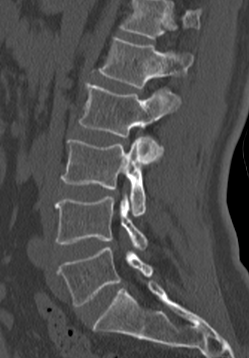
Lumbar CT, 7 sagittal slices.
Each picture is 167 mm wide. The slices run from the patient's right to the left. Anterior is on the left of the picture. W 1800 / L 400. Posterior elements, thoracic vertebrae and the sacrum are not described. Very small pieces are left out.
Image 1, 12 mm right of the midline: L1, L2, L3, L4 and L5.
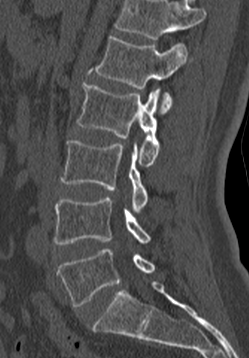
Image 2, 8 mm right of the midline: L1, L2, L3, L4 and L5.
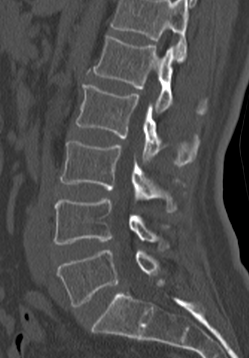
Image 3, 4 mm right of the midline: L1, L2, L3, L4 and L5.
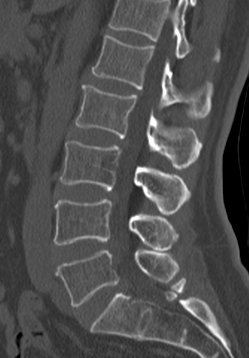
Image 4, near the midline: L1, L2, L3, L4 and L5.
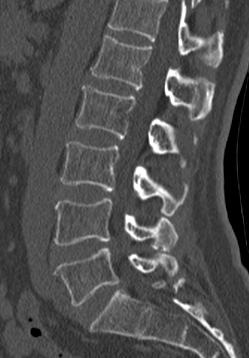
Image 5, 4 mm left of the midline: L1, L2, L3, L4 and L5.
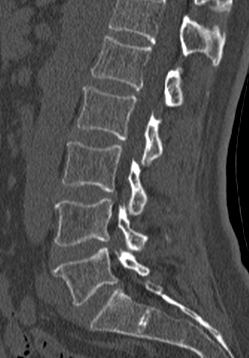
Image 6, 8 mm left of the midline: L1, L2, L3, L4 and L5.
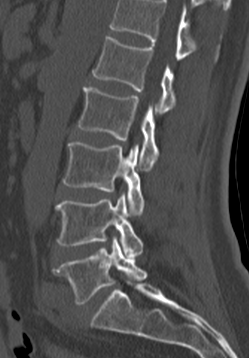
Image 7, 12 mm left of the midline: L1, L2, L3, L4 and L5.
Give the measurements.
Summary: Trabecular attenuation: 110 HU at L1, 100 HU at L2, 100 HU at L3, 90 HU at L4 and 100 HU at L5. The angle between the upper endplate of L1 and the lower endplate of L5 is about 45°. Inside its endplates, L4 is about 29 mm high at the front, 22 mm centrally and 25 mm at the back. Inside its endplates, L3 is about 28 mm high at the front, 22 mm centrally and 25 mm at the back.